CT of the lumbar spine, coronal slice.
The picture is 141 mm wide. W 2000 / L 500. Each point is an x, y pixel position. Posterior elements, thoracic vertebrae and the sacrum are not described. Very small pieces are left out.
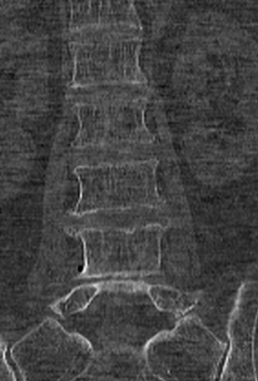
L1 body: (102, 63).
The L2 body is at (104, 122).
The L3 body is at (128, 185).
Position of the L4 body: (107, 250).
The L5 body appears in 3 pieces: (89, 290); (115, 285); (156, 291).
Findings: The slice shows the L1, L2, L3, L4 and L5 vertebral bodies. The cancellous bone measures about 50 HU at L1, 50 HU at L2, 40 HU at L3 and 60 HU at L4.